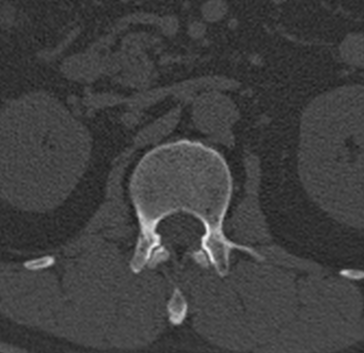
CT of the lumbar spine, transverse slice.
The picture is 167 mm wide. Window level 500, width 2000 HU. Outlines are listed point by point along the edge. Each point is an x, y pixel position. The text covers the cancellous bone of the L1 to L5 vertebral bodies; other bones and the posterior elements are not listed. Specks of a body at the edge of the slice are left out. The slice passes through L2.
The slice cuts through the L2 vertebral body. The cancellous bone of L2 covers about 12.3 cm² here. The cancellous bone of L2 measures about 160 HU.
The body of L2 is at outline (181, 142) (211, 149) (227, 168) (231, 189) (215, 227) (188, 210) (175, 210) (148, 223) (131, 193) (145, 157).